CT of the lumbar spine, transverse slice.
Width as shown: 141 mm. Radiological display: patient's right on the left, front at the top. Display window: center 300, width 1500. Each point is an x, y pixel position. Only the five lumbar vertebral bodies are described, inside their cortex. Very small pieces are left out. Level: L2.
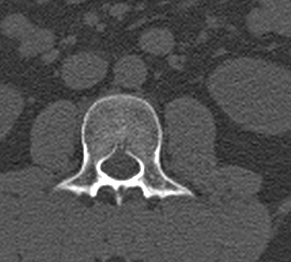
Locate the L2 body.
(114, 120).
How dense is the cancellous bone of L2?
Mean attenuation inside L2: about 180 HU.